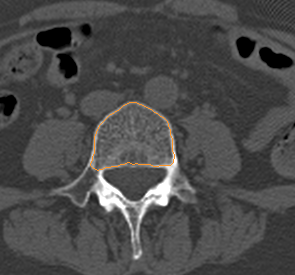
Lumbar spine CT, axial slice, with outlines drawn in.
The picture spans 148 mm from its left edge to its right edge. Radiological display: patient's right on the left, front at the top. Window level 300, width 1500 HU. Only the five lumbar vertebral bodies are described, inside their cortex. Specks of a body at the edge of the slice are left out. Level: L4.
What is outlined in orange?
The body of L4. Trabecular attenuation at L4 is about 120 HU.